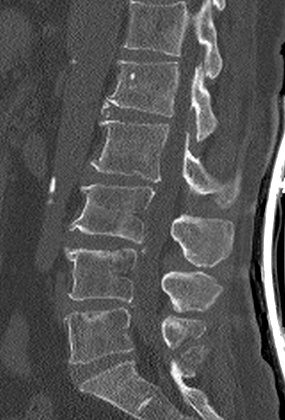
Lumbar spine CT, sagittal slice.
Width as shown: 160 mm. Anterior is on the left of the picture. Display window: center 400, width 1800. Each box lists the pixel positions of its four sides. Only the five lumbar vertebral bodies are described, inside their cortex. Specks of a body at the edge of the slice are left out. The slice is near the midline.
The slice shows the L1, L2, L3, L4 and L5 vertebral bodies. Trabecular attenuation: 190 HU at L1, 160 HU at L2, 140 HU at L3, 120 HU at L4 and 160 HU at L5. The angle between the upper endplate of L1 and the lower endplate of L5 is about 20°.
Position of the L1 body: box left=114, top=62, right=176, bottom=115.
The L2 body is at box left=95, top=122, right=167, bottom=181.
Position of the L3 body: box left=78, top=185, right=151, bottom=242.
The L4 body is at box left=71, top=250, right=135, bottom=302.
L5 body: box left=68, top=309, right=131, bottom=363.